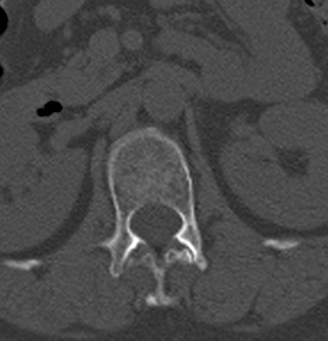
CT of the lumbar spine, transverse slice.
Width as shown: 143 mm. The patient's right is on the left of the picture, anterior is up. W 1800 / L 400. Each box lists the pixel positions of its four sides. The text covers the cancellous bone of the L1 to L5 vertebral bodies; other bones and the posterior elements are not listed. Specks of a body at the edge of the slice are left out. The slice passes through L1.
- The L1 vertebral body is shown.
- Here it is about 35 mm across and 38 mm from front to back.
- Trabecular attenuation at L1 is about 130 HU.
L1 body: box left=111, top=133, right=190, bottom=219.